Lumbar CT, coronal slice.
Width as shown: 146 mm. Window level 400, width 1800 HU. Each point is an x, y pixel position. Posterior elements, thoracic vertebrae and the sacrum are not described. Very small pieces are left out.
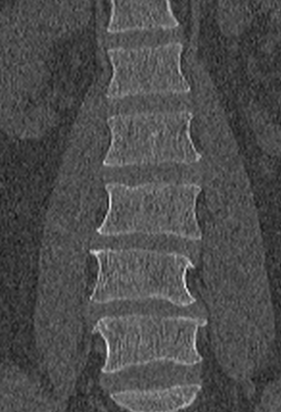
The slice shows the L1, L2, L3, L4 and L5 vertebral bodies. Trabecular attenuation: 150 HU at L1, 150 HU at L2, 140 HU at L3, 150 HU at L4 and 170 HU at L5.
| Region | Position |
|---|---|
| L1 body | (155, 69) |
| L2 body | (148, 136) |
| L3 body | (157, 208) |
| L4 body | (124, 274) |
| L5 body | (134, 338) |